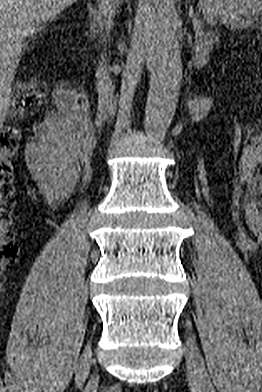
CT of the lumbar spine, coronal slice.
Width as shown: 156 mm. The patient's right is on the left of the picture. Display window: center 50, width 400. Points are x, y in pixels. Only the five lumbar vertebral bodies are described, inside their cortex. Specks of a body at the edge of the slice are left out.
The slice shows the L3, L4 and L5 vertebral bodies.
The body of L3 is at (139, 185).
Body of L4: (124, 252).
Body of L5: (128, 320).